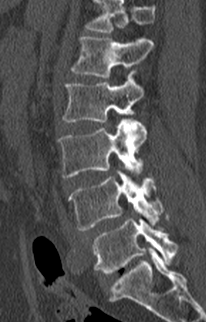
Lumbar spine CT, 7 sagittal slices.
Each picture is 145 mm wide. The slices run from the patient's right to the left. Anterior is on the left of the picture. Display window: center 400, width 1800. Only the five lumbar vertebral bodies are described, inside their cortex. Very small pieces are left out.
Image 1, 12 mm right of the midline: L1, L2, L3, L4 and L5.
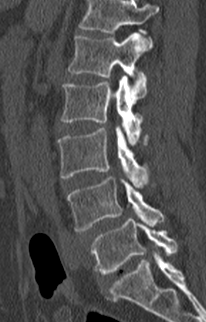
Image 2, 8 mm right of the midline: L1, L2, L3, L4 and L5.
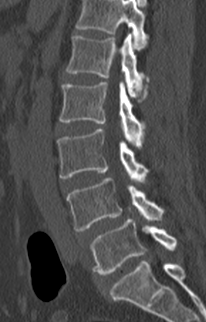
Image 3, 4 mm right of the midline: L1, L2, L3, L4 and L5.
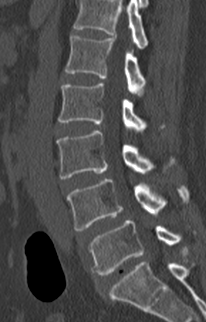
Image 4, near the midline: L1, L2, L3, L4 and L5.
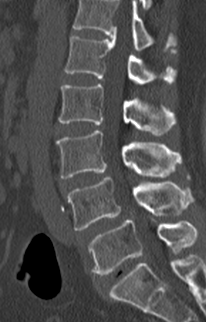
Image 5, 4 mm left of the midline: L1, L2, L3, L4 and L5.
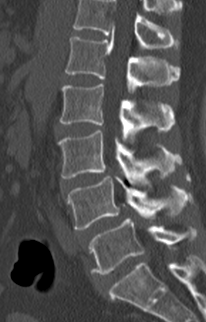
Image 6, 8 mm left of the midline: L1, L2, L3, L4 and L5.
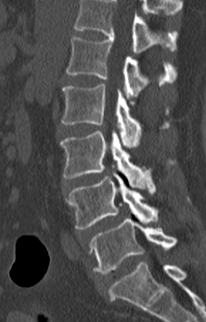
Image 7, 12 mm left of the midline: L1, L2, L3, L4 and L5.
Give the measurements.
- The cancellous bone measures about 150 HU at L1, 150 HU at L2, 140 HU at L3, 140 HU at L4 and 140 HU at L5.
- The angle between the upper endplate of L1 and the lower endplate of L5 is about 40°.
- Heights of L3 within the cortex: about 27 mm anterior, 22 mm central, 26 mm posterior.
- Heights of L4 within the cortex: about 26 mm anterior, 21 mm central, 23 mm posterior.